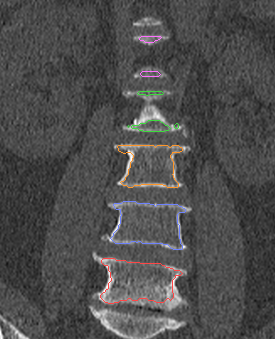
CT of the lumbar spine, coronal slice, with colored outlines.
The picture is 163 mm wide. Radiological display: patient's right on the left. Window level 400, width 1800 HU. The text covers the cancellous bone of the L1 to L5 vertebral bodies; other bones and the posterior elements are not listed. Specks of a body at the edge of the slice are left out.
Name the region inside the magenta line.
The L1 body.
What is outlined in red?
The L5 body. Mean attenuation inside L5: about 240 HU.
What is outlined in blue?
The cancellous bone of the L4 body.
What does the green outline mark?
The L2 body.
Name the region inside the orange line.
The cancellous bone of the L3 body.